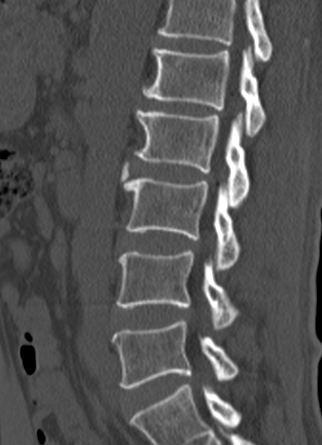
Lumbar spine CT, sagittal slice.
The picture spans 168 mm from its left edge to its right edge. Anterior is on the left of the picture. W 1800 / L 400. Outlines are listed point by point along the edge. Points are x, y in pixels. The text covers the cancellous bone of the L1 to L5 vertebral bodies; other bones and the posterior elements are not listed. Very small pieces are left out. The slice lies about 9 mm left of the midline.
Lumbar vertebral bodies on this slice: L1, L2, L3, L4 and L5. Trabecular attenuation: 120 HU at L1, 150 HU at L2, 120 HU at L3, 130 HU at L4 and 120 HU at L5.
L1 vertebral body: outline 157,51 195,57 225,54 221,106 150,95 158,87 161,73.
The L2 vertebral body is at outline 142,114 216,119 207,169 196,164 146,160 143,153 149,145 149,132.
Position of the L3 vertebral body: outline 138,181 173,187 203,184 203,201 197,214 197,235 173,228 131,230 139,197 139,191 135,187.
L4 vertebral body: outline 128,254 157,258 191,255 184,279 187,304 175,300 120,304.
The L5 vertebral body is at outline 178,323 184,325 182,353 187,371 166,369 129,387 124,386 126,370 117,336 132,331 165,331.